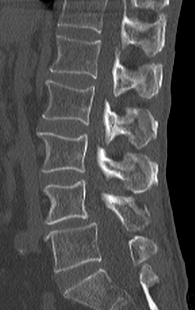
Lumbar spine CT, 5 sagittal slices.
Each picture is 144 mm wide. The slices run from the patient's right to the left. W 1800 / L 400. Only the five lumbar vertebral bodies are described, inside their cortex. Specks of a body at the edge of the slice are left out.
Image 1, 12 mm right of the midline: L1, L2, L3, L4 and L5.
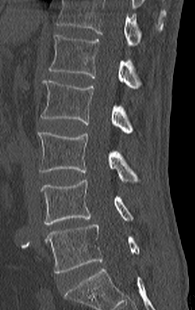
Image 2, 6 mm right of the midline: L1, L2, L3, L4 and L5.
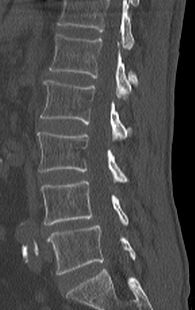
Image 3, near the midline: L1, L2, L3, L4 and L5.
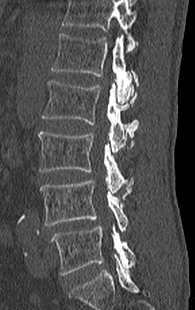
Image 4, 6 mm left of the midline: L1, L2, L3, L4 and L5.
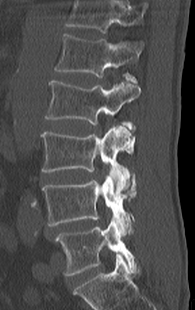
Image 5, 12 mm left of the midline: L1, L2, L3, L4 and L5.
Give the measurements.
- The cancellous bone measures about 70 HU at L1, 60 HU at L2, 80 HU at L3, 100 HU at L4 and 110 HU at L5.
- The angle between the upper endplate of L1 and the lower endplate of L5 is about 30°.
- Heights of L4 within the cortex: about 29 mm anterior, 23 mm central, 24 mm posterior.
- Heights of L5 within the cortex: about 30 mm anterior, 25 mm central, 24 mm posterior.